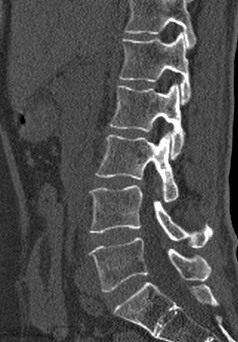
Lumbar CT, 5 sagittal slices.
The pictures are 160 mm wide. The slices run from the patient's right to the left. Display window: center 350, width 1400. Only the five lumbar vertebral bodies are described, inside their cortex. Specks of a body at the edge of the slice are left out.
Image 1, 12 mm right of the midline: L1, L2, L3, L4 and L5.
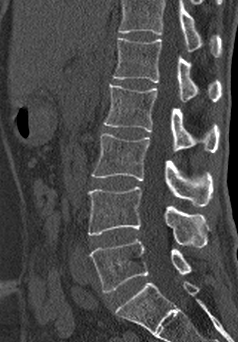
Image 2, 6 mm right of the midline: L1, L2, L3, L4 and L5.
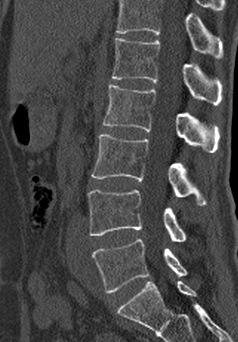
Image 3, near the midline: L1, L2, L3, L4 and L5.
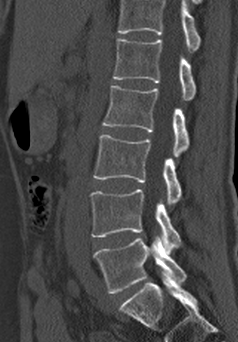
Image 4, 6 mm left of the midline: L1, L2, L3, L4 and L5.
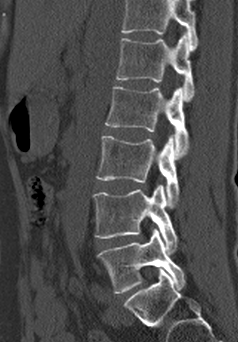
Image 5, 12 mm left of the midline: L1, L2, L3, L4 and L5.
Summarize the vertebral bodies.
Trabecular attenuation: 100 HU at L1, 110 HU at L2, 100 HU at L3, 110 HU at L4 and 120 HU at L5. The angle between the upper endplate of L1 and the lower endplate of L5 is about 35°. Heights of L3 within the cortex: about 28 mm anterior, 22 mm central, 25 mm posterior. Inside its endplates, L4 is about 29 mm high at the front, 21 mm centrally and 23 mm at the back.